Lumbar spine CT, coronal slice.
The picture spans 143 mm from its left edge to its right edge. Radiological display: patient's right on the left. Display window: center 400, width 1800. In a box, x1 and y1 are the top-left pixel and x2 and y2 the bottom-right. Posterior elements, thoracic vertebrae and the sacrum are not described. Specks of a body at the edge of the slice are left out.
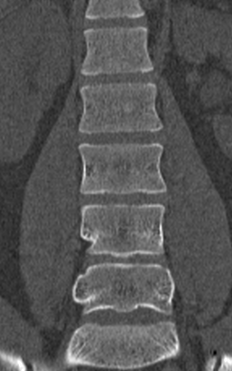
The slice cuts through L1, L2, L3, L4 and L5. Trabecular attenuation: 210 HU at L1, 180 HU at L2, 190 HU at L3, 230 HU at L4 and 190 HU at L5.
The L1 body is at box x1=84 y1=30 x2=150 y2=74.
Position of the L2 body: box x1=82 y1=85 x2=160 y2=132.
L3 body: box x1=81 y1=144 x2=164 y2=192.
Position of the L4 body: box x1=82 y1=205 x2=162 y2=255.
The L5 body is at box x1=76 y1=265 x2=171 y2=312.